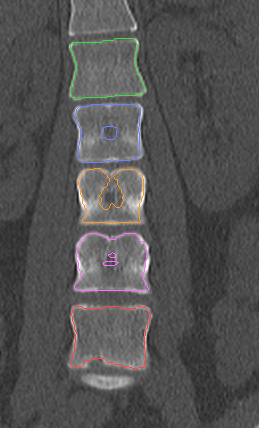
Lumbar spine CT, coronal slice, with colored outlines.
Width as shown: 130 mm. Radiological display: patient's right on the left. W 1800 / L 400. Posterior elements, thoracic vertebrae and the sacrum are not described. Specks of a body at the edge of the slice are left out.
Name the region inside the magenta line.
The L4 body. Trabecular attenuation at L4 is about 320 HU.
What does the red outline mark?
The L5 body.
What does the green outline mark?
The L1 body. The cancellous bone of L1 measures about 250 HU.
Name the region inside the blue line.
The cancellous bone of the L2 body.
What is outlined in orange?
The cancellous bone of the L3 body.